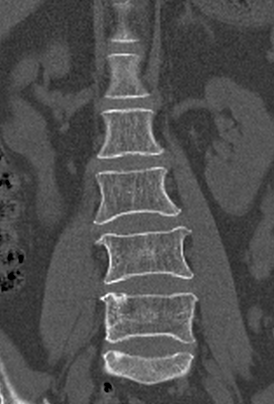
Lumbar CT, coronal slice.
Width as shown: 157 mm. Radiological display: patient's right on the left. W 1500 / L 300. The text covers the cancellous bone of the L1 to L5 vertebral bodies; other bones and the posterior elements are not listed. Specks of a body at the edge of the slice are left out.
- The slice cuts through L1, L2, L3, L4 and L5.